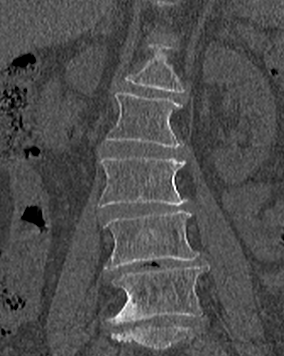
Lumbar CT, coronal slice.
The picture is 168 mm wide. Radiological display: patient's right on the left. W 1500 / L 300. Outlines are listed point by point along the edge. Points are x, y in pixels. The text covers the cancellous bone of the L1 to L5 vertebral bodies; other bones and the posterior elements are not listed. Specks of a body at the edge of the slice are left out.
The slice shows the L1, L2, L3, L4 and L5 vertebral bodies. Trabecular attenuation: 130 HU at L1, 80 HU at L2, 90 HU at L3, 110 HU at L4 and 80 HU at L5.
{"L1 body": "outline (155, 61) (161, 61) (167, 67) (169, 73) (182, 87) (181, 91) (154, 88) (136, 83) (130, 78) (141, 74)", "L2 body": "outline (118, 93) (131, 94) (143, 100) (172, 101) (174, 108) (166, 121) (176, 145) (172, 147) (157, 142) (110, 140) (108, 136) (122, 118) (122, 105)", "L3 body": "outline (107, 159) (177, 162) (173, 187) (179, 203) (119, 201) (100, 205) (108, 188) (108, 170) (103, 163)", "L4 body": "outline (181, 213) (188, 215) (185, 221) (185, 239) (188, 248) (194, 254) (191, 259) (178, 256) (153, 256) (145, 259) (137, 257) (108, 270) (116, 248) (115, 233) (108, 228) (110, 222) (147, 215)", "L5 body": "outline (203, 267) (208, 268) (196, 276) (193, 286) (198, 316) (187, 312) (143, 316) (128, 309) (132, 296) (122, 285) (125, 276)"}